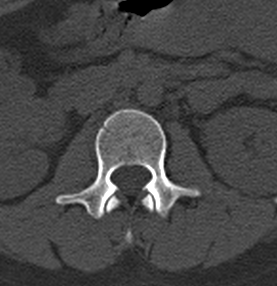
Lumbar spine CT, axial slice.
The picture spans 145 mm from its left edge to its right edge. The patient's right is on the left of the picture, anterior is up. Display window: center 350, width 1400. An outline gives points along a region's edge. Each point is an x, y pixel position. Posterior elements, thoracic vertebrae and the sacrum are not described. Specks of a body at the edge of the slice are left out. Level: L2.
L2 vertebral body: outline 127,111 146,114 160,128 163,150 159,172 136,160 120,163 108,172 101,169 100,132 113,116.
The slice cuts through the L2 vertebral body. It measures about 35 mm across and 32 mm from front to back on this slice. The cancellous bone of L2 measures about 220 HU.